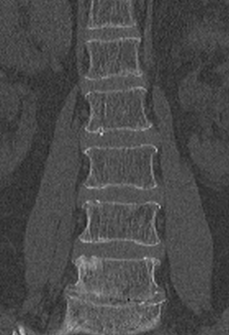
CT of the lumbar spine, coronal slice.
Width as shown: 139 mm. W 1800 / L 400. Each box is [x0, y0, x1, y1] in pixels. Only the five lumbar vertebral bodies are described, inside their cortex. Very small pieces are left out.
- Lumbar vertebral bodies on this slice: L1, L2, L3, L4 and L5.
The L1 body is at box [87, 37, 140, 80].
Position of the L2 body: box [88, 88, 149, 133].
The L3 body is at box [87, 146, 155, 189].
L4 body: box [82, 202, 159, 244].
L5 body: box [75, 259, 160, 304].